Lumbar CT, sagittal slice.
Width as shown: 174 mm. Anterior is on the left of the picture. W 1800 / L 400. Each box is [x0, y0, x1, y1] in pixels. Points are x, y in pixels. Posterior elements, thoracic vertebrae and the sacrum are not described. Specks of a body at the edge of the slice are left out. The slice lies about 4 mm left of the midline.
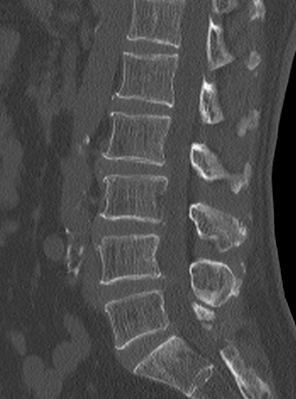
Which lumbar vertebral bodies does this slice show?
L1, L2, L3, L4 and L5.
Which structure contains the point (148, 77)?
The L1 body.
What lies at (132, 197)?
The L3 body.
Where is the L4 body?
Box [101, 236, 159, 283].
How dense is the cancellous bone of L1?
The cancellous bone of L1 measures about 100 HU.
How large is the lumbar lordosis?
Lordosis from the top of L1 to the bottom of L5 measures about 25°.